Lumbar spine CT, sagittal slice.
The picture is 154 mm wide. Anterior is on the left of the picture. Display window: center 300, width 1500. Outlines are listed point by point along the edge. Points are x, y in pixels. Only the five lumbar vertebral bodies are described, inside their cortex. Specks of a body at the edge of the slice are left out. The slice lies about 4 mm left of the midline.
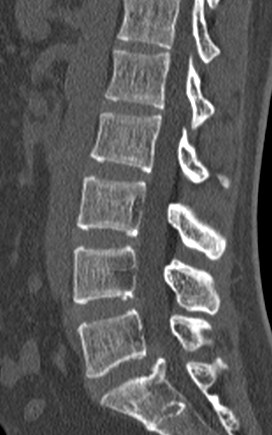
Lumbar vertebral bodies on this slice: L1, L2, L3, L4 and L5. Trabecular attenuation: 190 HU at L1, 220 HU at L2, 220 HU at L3, 230 HU at L4 and 210 HU at L5.
Position of the L1 body: outline (116, 54) (167, 55) (160, 94) (161, 107) (150, 102) (127, 102) (107, 96) (116, 79).
Position of the L2 body: outline (102, 114) (112, 117) (158, 118) (156, 135) (151, 142) (153, 152) (149, 167) (139, 163) (104, 162) (98, 156) (93, 156) (102, 130).
Position of the L3 body: outline (86, 179) (95, 183) (142, 184) (142, 202) (120, 205) (139, 211) (135, 230) (81, 225).
Position of the L4 body: outline (79, 249) (130, 250) (135, 265) (111, 272) (114, 278) (133, 278) (132, 293) (128, 297) (76, 299).
The L5 body is at outline (126, 315) (137, 315) (139, 330) (132, 333) (142, 338) (144, 355) (125, 355) (103, 373) (89, 376) (82, 326).